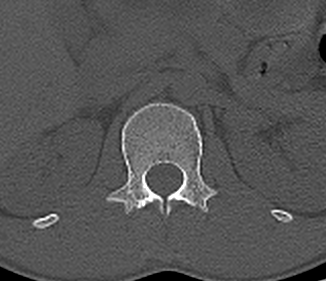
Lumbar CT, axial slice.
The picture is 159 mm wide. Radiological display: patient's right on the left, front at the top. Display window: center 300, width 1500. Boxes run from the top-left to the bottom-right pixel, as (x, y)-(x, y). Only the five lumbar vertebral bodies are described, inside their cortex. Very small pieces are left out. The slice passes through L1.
Body of L1: box (124, 105)-(200, 173).
The L1 vertebral body is shown. Cross-sectional area of the cancellous bone of L1: about 9.7 cm². The cancellous bone of L1 measures about 220 HU.